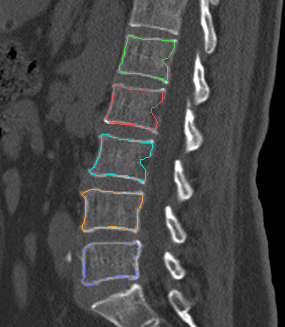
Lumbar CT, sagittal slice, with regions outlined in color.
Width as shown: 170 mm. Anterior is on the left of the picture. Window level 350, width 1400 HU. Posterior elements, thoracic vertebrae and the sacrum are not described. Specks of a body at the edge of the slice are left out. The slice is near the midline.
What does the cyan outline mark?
The cancellous bone of the body of L3. The cancellous bone of L3 measures about 160 HU.
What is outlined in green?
The cancellous bone of the body of L1.
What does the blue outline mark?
The cancellous bone of the body of L5.
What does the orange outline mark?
The body of L4.
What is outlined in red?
The body of L2.